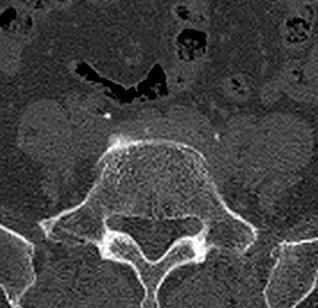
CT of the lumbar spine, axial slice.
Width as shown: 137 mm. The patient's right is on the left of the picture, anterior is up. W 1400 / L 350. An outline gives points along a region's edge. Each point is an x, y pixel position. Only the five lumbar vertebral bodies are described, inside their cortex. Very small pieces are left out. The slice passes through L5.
The L5 vertebral body is shown. It measures about 55 mm across and 32 mm from front to back on this slice. Trabecular attenuation at L5 is about 100 HU.
The body of L5 is at outline 125,143 194,150 215,185 215,214 146,217 99,212 91,194 108,167 110,151.